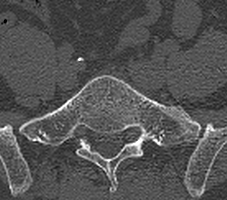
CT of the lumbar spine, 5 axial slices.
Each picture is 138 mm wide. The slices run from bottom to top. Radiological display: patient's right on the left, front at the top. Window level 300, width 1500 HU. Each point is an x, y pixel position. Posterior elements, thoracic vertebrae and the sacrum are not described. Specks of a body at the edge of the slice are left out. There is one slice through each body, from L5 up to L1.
Image 1, axial: L5 body at (107, 105).
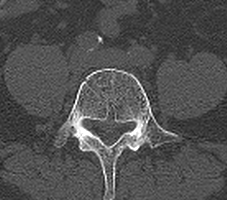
Image 2, axial: L4 body at (116, 92).
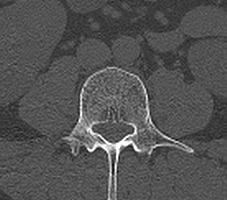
Image 3, axial: L3 body at (121, 94).
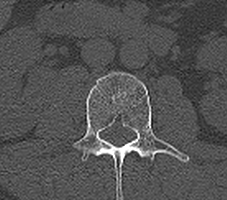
Image 4, axial: L2 body at (121, 95).
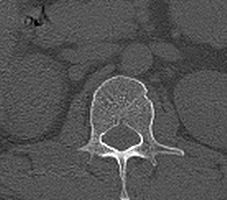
Image 5, axial: L1 body at (120, 100).
Trabecular attenuation: 130 HU at L1, 120 HU at L2, 120 HU at L3, 120 HU at L4 and 130 HU at L5.